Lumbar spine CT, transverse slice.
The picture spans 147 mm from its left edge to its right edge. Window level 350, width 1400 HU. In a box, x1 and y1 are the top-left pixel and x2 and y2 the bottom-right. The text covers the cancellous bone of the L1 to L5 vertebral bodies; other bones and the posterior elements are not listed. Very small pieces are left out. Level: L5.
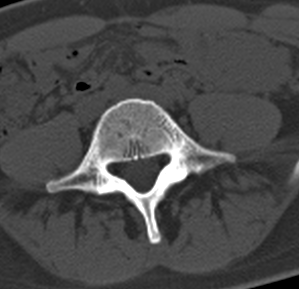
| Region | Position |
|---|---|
| L5 body | box x1=93 y1=101 x2=180 y2=162 |
The slice cuts through the L5 vertebral body. Cross-sectional area of the cancellous bone of L5: about 9.1 cm². Trabecular attenuation at L5 is about 300 HU.